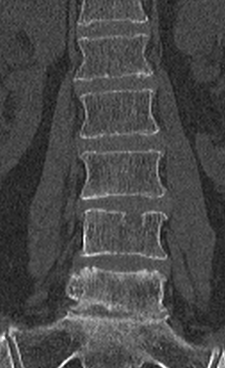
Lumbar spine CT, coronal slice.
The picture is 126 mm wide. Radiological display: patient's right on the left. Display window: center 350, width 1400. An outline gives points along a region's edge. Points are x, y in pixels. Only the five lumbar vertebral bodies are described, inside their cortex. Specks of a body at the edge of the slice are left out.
The slice shows the L1, L2, L3, L4 and L5 vertebral bodies. The cancellous bone measures about 70 HU at L1, 60 HU at L2, 80 HU at L3, 90 HU at L4 and 130 HU at L5.
{"L1 vertebral body": "outline 117,35 147,37 143,53 152,73 78,80 84,62 80,40", "L2 vertebral body": "outline 125,90 151,91 149,111 156,132 85,137 82,133 87,108 82,97", "L3 vertebral body": "outline 148,151 160,153 157,160 157,179 164,189 161,196 152,198 140,194 106,194 83,197 89,178 87,163 83,158 85,153", "L4 vertebral body": "outline 90,210 119,212 125,216 135,213 141,216 149,212 163,213 164,218 158,226 158,245 164,257 154,258 140,253 84,254 87,237 85,214", "L5 vertebral body": "outline 86,270 157,274 162,278 160,303 164,318 143,321 136,313 104,305 88,305 80,310 82,301 71,295 73,278"}